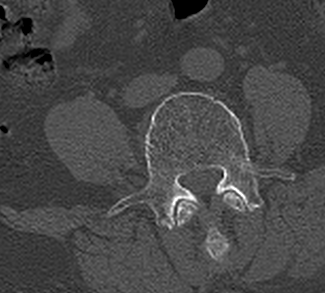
CT of the lumbar spine, transverse slice.
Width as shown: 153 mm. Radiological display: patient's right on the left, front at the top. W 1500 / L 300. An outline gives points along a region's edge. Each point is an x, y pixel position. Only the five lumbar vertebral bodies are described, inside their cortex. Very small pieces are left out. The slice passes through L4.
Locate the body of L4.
Outline 178,95 213,99 236,119 245,146 245,160 237,169 198,165 170,182 153,179 148,146 154,116.
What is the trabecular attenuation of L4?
Mean attenuation inside L4: about 40 HU.